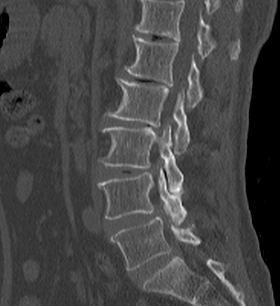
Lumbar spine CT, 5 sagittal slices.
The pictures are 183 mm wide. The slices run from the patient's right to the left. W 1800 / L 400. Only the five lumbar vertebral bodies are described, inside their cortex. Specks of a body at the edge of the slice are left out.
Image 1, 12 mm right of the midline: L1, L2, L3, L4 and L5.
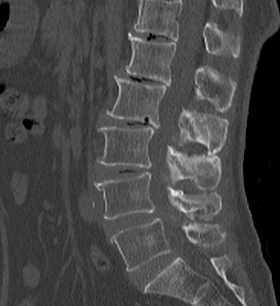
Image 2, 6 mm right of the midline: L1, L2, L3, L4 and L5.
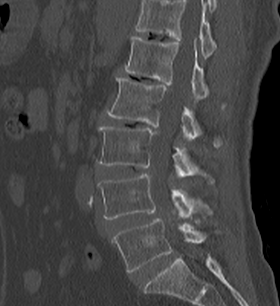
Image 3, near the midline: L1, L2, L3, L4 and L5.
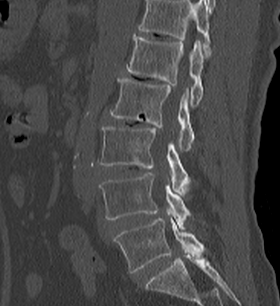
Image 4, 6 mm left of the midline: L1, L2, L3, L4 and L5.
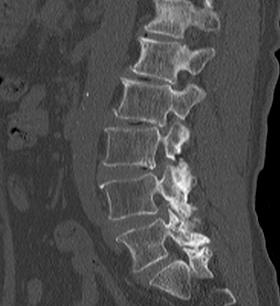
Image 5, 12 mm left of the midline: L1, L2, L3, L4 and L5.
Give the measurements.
Summary: Trabecular attenuation: 110 HU at L1, 100 HU at L2, 90 HU at L3, 70 HU at L4 and 120 HU at L5. Lordosis from the top of L1 to the bottom of L5 measures about 35°. Inside its endplates, L5 is about 25 mm high at the front, 20 mm centrally and 22 mm at the back. Inside its endplates, L2 is about 26 mm high at the front, 21 mm centrally and 26 mm at the back.